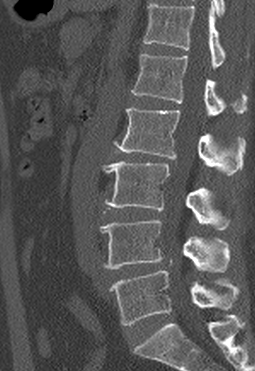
Lumbar spine CT, sagittal slice.
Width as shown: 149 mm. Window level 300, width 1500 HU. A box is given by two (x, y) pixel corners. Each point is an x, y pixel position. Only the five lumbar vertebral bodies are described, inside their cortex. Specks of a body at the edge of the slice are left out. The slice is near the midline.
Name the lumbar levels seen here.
L1, L2, L3, L4 and L5.
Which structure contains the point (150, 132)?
The L2 vertebral body.
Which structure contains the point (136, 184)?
The L3 vertebral body.
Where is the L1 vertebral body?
Box (134, 56)-(186, 101).
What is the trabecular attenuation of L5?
Trabecular attenuation at L5 is about 150 HU.
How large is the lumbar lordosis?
The angle between the upper endplate of L1 and the lower endplate of L5 is about 25°.